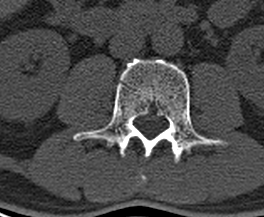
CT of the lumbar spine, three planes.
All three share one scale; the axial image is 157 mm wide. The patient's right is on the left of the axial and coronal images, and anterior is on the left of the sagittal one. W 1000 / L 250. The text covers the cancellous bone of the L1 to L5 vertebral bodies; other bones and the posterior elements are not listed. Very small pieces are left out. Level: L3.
Image 1, axial: L3, about 160 HU.
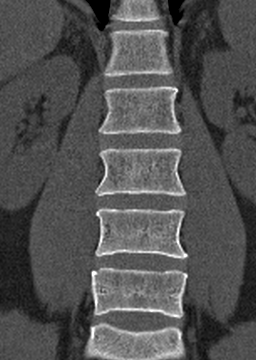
Image 2, coronal: L1, L2, L3, L4 and L5.
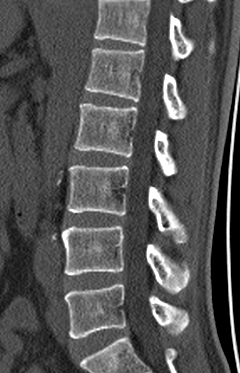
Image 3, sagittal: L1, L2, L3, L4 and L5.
The cancellous bone measures about 170 HU at L1, 170 HU at L2, 160 HU at L3, 170 HU at L4 and 170 HU at L5. Lordosis from the top of L1 to the bottom of L5 measures about 15°. Heights of L2 within the cortex: about 26 mm anterior, 24 mm central, 27 mm posterior. Inside its endplates, L4 is about 26 mm high at the front, 24 mm centrally and 26 mm at the back.